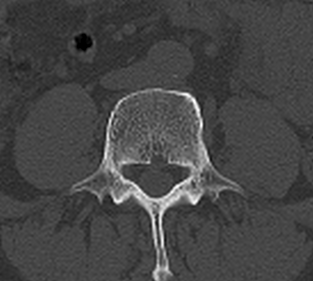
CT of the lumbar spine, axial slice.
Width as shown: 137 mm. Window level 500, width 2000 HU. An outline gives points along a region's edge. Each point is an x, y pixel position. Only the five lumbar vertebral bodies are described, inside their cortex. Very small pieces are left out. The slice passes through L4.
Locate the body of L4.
Outline 153,91 186,95 194,103 200,122 203,165 196,168 189,162 172,162 163,152 153,153 146,162 131,160 116,166 107,158 109,130 118,105 132,95.
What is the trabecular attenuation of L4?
Trabecular attenuation at L4 is about 180 HU.